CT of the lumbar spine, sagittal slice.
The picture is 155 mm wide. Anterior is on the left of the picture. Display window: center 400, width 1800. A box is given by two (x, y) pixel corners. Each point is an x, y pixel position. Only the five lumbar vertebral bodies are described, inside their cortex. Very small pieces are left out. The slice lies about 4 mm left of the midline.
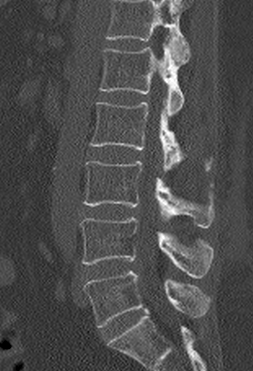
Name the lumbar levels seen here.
L1, L2, L3, L4 and L5.
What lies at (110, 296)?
The L5 vertebral body.
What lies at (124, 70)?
The L1 vertebral body.
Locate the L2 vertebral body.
Box (92, 104)-(145, 147).
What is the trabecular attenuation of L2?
Mean attenuation inside L2: about 90 HU.